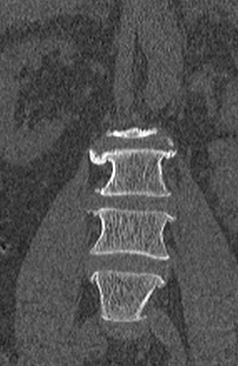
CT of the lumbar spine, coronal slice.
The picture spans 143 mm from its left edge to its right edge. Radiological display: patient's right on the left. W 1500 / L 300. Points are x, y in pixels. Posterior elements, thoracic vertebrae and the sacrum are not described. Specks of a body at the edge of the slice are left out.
The slice shows the L2, L3, L4 and L5 vertebral bodies. The cancellous bone measures about 150 HU at L3, 180 HU at L4 and 160 HU at L5.
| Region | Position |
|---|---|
| L2 body | (130, 134) |
| L3 body | (134, 172) |
| L4 body | (123, 231) |
| L5 body | (123, 293) |